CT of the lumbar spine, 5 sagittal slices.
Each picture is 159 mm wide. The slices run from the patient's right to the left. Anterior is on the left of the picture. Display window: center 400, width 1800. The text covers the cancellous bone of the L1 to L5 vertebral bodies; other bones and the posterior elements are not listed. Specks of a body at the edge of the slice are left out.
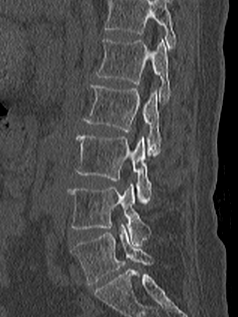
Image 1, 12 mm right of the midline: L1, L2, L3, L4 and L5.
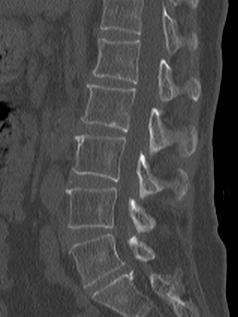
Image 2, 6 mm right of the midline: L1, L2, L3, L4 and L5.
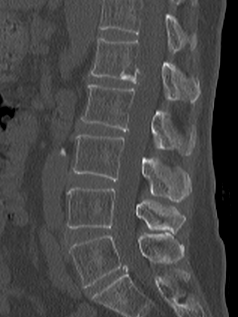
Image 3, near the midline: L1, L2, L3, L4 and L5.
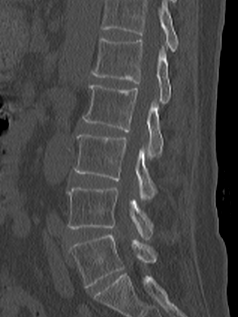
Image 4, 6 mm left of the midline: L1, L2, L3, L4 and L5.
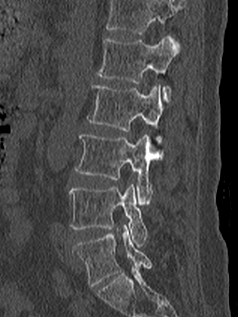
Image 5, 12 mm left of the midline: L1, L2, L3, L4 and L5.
Trabecular attenuation: 70 HU at L1, 60 HU at L2, 60 HU at L3, 60 HU at L4 and 100 HU at L5. The angle between the upper endplate of L1 and the lower endplate of L5 is about 30°. Inside its endplates, L3 is about 24 mm high at the front, 22 mm centrally and 26 mm at the back. Heights of L4 within the cortex: about 26 mm anterior, 23 mm central, 25 mm posterior.